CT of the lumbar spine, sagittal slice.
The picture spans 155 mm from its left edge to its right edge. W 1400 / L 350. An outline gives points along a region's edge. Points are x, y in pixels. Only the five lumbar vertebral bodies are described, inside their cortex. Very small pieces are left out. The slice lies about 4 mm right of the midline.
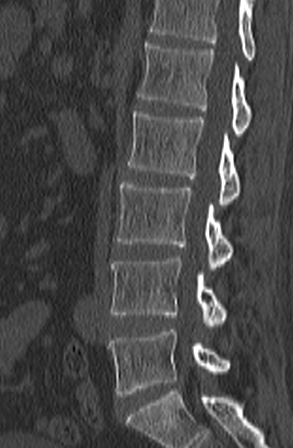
- Lumbar vertebral bodies on this slice: L1, L2, L3, L4 and L5.
The L1 body is at outline 147,47 211,53 201,84 205,109 141,97 148,76.
Position of the L2 body: outline 135,115 155,116 158,120 201,121 192,154 193,175 130,165 135,148.
The L3 body is at outline 125,183 131,187 190,191 183,213 182,245 177,242 117,239.
L4 body: outline 172,257 180,262 173,277 174,313 112,312 117,280 113,264 165,264.
L5 body: outline 170,330 176,336 171,359 175,382 140,384 119,395 115,353 110,343 143,340.